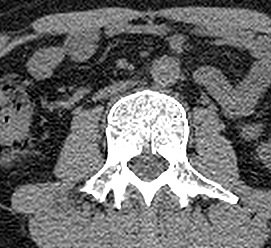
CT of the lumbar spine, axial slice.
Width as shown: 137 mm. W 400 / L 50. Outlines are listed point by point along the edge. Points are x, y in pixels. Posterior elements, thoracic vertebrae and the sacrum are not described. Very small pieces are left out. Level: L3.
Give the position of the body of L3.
Outline 145,93 169,98 181,108 186,131 181,159 160,152 148,137 134,154 120,161 113,157 108,130 114,109 123,100.
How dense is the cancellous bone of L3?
Trabecular attenuation at L3 is about 230 HU.